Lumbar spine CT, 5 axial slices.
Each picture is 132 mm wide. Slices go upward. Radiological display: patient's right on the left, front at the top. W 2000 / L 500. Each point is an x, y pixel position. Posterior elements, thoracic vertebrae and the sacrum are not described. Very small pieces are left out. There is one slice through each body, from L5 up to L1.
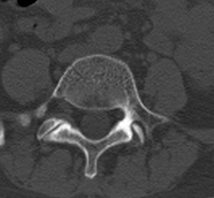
Image 1, axial: L5 body at (98, 82).
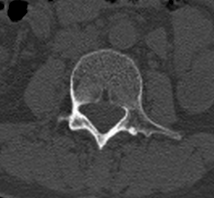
Image 2, axial: L4 body at (105, 73).
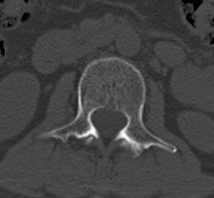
Image 3, axial: L3 body at (111, 81).
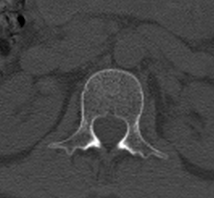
Image 4, axial: L2 body at (110, 90).
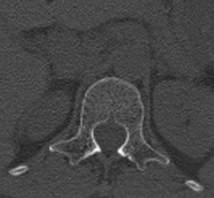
Image 5, axial: L1 body at (111, 98).
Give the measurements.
The cancellous bone measures about 100 HU at L1, 110 HU at L2, 100 HU at L3, 110 HU at L4 and 120 HU at L5.